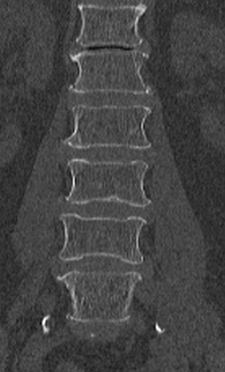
Lumbar CT, coronal slice.
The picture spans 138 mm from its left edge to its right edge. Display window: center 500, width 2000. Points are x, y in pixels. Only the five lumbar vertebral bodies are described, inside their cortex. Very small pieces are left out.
The slice cuts through L1, L2, L3, L4 and L5. Trabecular attenuation: 90 HU at L1, 90 HU at L2, 70 HU at L3, 70 HU at L4 and 110 HU at L5.
The L1 body is at (100, 71).
Position of the L2 body: (108, 126).
The L3 body is at (91, 181).
Position of the L4 body: (85, 236).
L5 body: (97, 295).